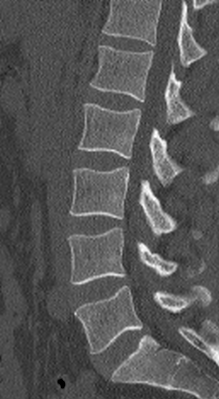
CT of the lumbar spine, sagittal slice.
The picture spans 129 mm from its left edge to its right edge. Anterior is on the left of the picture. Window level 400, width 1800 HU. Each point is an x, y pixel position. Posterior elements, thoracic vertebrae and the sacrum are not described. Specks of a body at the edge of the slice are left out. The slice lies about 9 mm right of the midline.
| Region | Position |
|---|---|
| L1 vertebral body | (125, 72) |
| L2 vertebral body | (115, 131) |
| L3 vertebral body | (93, 192) |
| L4 vertebral body | (92, 256) |
| L5 vertebral body | (103, 321) |
Lumbar vertebral bodies on this slice: L1, L2, L3, L4 and L5.